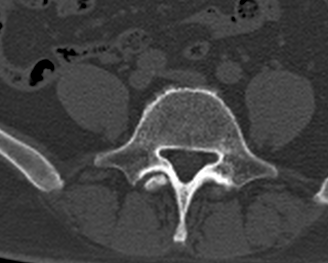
Lumbar CT, transverse slice.
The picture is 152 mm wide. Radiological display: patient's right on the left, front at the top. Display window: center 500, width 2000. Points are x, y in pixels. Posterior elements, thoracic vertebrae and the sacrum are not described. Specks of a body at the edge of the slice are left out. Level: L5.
- The slice cuts through the L5 vertebral body.
- Cross-sectional area of the cancellous bone of L5: about 10.1 cm².
- Trabecular attenuation at L5 is about 140 HU.
The L5 vertebral body is at (182, 118).